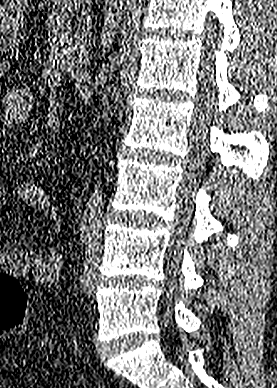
Lumbar spine CT, sagittal slice.
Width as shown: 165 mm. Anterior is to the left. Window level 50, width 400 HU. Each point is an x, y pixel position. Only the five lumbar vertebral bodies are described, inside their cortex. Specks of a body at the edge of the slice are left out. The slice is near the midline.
The body of L1 is at (168, 64).
The body of L2 is at (162, 125).
Body of L3: (147, 186).
The body of L4 is at (127, 251).
The body of L5 is at (121, 310).
Findings: The slice cuts through L1, L2, L3, L4 and L5. The cancellous bone measures about 170 HU at L1, 190 HU at L2, 160 HU at L3, 180 HU at L4 and 180 HU at L5. The angle between the upper endplate of L1 and the lower endplate of L5 is about 10°.